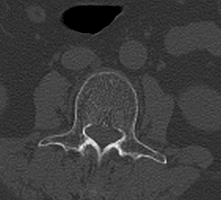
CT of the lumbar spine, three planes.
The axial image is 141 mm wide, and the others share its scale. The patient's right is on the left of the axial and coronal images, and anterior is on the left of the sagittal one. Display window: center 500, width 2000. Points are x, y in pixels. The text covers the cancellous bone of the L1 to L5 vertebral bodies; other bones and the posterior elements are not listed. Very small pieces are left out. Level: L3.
Image 1, axial: L3 vertebral body at (108, 98).
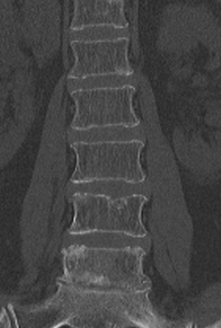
Image 2, coronal: L1 vertebral body at (94, 57); L2 vertebral body at (97, 107); L3 vertebral body at (102, 160); L4 vertebral body at (93, 212); L5 vertebral body at (122, 268).
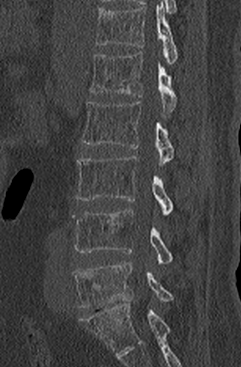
Image 3, sagittal: L1 vertebral body at (113, 73); L2 vertebral body at (106, 124); L3 vertebral body at (109, 177); L4 vertebral body at (94, 231); L5 vertebral body at (97, 287).
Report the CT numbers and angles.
The cancellous bone measures about 80 HU at L1, 70 HU at L2, 70 HU at L3, 70 HU at L4 and 120 HU at L5. Lordosis from the top of L1 to the bottom of L5 measures about 15°. Inside its endplates, L5 is about 24 mm high at the front, 19 mm centrally and 22 mm at the back. Heights of L1 within the cortex: about 24 mm anterior, 22 mm central, 25 mm posterior.